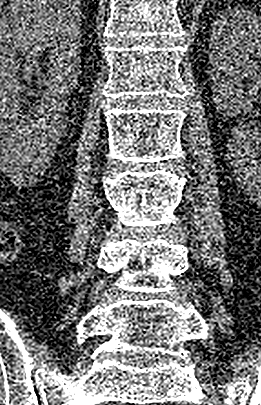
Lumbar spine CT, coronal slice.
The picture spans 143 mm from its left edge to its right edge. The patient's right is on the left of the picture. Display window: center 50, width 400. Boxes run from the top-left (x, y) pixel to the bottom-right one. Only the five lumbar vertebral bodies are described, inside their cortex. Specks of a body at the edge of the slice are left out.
- Lumbar vertebral bodies on this slice: L1, L2, L3, L4 and L5.
- Trabecular attenuation: 90 HU at L1, 100 HU at L2, 120 HU at L3 and 80 HU at L5.
Body of L1: box (105, 49) to (185, 96).
The body of L2 is at box (107, 111) to (182, 158).
Position of the body of L3: box (107, 174) to (182, 222).
The body of L4 appears in 3 pieces: box (103, 245) to (125, 267); box (129, 275) to (167, 289); box (149, 242) to (184, 271).
The body of L5 is at box (94, 302) to (195, 349).